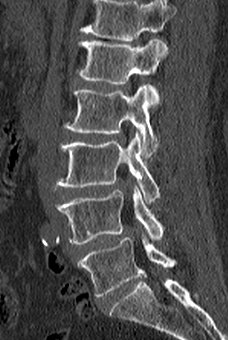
Lumbar CT, 7 sagittal slices.
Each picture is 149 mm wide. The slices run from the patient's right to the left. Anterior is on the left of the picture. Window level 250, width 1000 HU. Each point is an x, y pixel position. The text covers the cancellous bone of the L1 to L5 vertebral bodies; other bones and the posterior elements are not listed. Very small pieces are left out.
Image 1, 12 mm right of the midline: body of L1 at (109, 63); body of L2 at (102, 113); body of L3 at (89, 165); body of L4 at (89, 217); body of L5 at (109, 267).
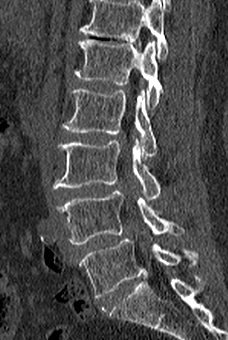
Image 2, 8 mm right of the midline: body of L1 at (111, 63); body of L2 at (94, 112); body of L3 at (86, 164); body of L4 at (87, 217); body of L5 at (107, 267).
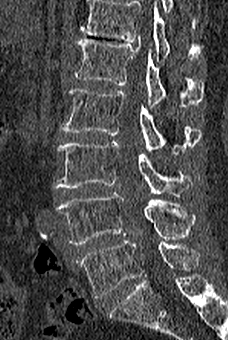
Image 3, 4 mm right of the midline: body of L1 at (102, 61); body of L2 at (93, 112); body of L3 at (84, 164); body of L4 at (87, 217); body of L5 at (105, 268).
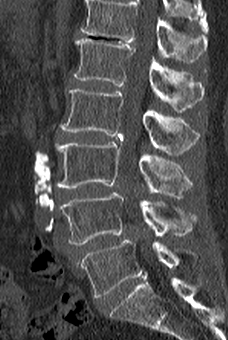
Image 4, near the midline: body of L1 at (100, 61); body of L2 at (93, 110); body of L3 at (84, 163); body of L4 at (87, 217); body of L5 at (106, 268).
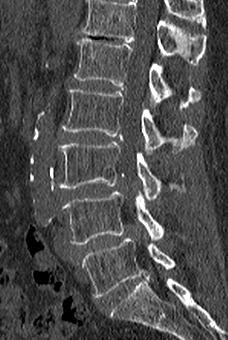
Image 5, 4 mm left of the midline: body of L1 at (99, 61); body of L2 at (91, 111); body of L3 at (84, 163); body of L4 at (90, 217); body of L5 at (107, 267).
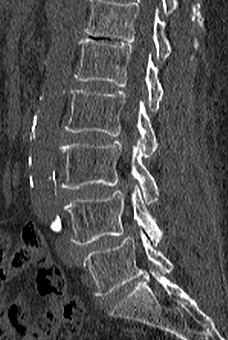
Image 6, 8 mm left of the midline: body of L1 at (101, 61); body of L2 at (91, 111); body of L3 at (86, 164); body of L4 at (90, 218); body of L5 at (110, 267).
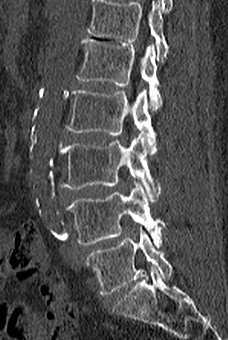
Image 7, 12 mm left of the midline: body of L1 at (104, 62); body of L2 at (93, 111); body of L3 at (88, 165); body of L4 at (94, 219); body of L5 at (115, 266).
The cancellous bone measures about 90 HU at L1, 80 HU at L2, 70 HU at L3, 80 HU at L4 and 110 HU at L5. Lordosis from the top of L1 to the bottom of L5 measures about 35°. Inside its endplates, L5 is about 28 mm high at the front, 20 mm centrally and 23 mm at the back. Inside its endplates, L3 is about 28 mm high at the front, 21 mm centrally and 26 mm at the back.